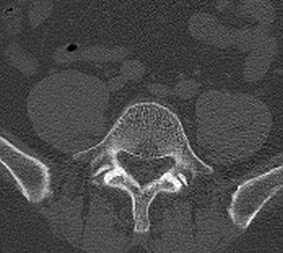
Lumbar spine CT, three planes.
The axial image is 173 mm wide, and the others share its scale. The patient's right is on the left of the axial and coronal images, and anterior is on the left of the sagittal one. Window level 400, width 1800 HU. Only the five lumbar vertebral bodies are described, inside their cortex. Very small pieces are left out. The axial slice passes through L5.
Image 1, axial: L5, about 170 HU.
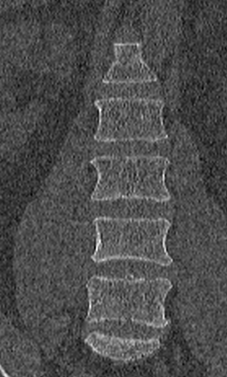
Image 2, coronal: L1, L2, L3, L4 and L5.
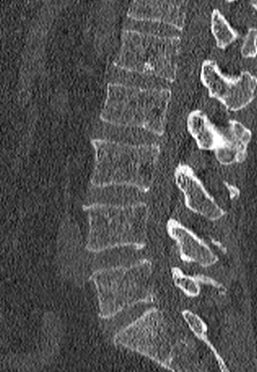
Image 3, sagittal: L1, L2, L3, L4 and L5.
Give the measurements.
- Trabecular attenuation: 140 HU at L1, 130 HU at L2, 130 HU at L3, 150 HU at L4 and 160 HU at L5.
- Lordosis from the top of L1 to the bottom of L5 measures about 25°.
- Heights of L4 within the cortex: about 28 mm anterior, 23 mm central, 24 mm posterior.
- Inside its endplates, L5 is about 29 mm high at the front, 23 mm centrally and 26 mm at the back.